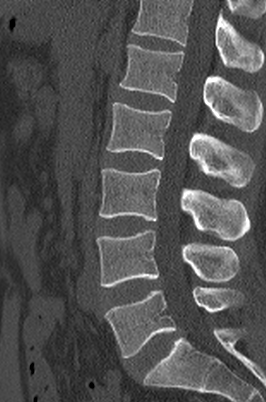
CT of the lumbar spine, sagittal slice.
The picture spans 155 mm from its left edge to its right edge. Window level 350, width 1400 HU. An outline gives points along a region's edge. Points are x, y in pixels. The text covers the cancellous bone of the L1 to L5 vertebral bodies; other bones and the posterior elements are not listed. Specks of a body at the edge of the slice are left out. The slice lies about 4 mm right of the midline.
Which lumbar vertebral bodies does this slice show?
L1, L2, L3, L4 and L5.
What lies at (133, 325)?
The L5 vertebral body.
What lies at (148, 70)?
The L1 vertebral body.
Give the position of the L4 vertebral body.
Outline 146,233 154,234 154,244 146,257 153,260 157,274 133,274 101,284 102,252 98,239 130,240.
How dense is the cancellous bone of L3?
Trabecular attenuation at L3 is about 200 HU.
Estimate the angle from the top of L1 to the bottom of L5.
The angle between the upper endplate of L1 and the lower endplate of L5 is about 45°.